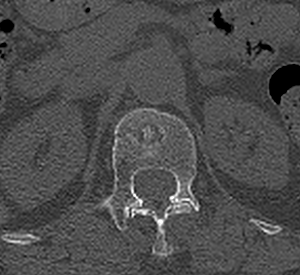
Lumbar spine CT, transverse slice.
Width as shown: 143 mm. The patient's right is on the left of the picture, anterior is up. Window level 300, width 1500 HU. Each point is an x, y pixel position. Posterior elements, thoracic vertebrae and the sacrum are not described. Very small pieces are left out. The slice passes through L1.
Position of the body of L1: (146, 138).
- The slice cuts through the L1 vertebral body.
- The cancellous bone of L1 covers about 9.5 cm² here.